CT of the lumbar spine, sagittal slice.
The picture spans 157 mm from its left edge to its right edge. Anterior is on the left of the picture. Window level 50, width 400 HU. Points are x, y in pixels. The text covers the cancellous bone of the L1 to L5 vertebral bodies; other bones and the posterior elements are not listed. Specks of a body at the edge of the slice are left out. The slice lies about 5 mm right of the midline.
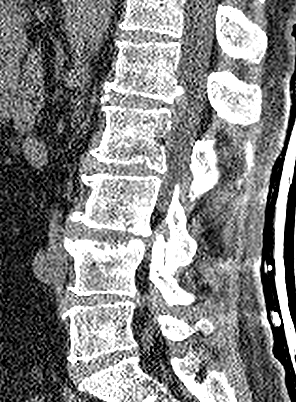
The slice shows the L1, L2, L3, L4 and L5 vertebral bodies. The cancellous bone measures about 160 HU at L1, 160 HU at L2, 150 HU at L3, 140 HU at L4 and 170 HU at L5. Lordosis from the top of L1 to the bottom of L5 measures about 20°.
{"body of L1": "(148, 69)", "body of L2": "(129, 138)", "body of L3": "(123, 202)", "body of L4": "(111, 271)", "body of L5": "(95, 330)"}